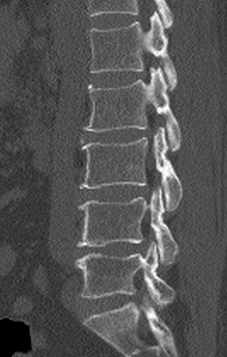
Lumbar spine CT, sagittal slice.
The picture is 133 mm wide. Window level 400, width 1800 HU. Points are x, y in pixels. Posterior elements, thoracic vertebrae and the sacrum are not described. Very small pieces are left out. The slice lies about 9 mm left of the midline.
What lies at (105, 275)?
The L5 body.
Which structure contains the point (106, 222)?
The L4 body.
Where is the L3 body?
(109, 163).
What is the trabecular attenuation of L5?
The cancellous bone of L5 measures about 100 HU.